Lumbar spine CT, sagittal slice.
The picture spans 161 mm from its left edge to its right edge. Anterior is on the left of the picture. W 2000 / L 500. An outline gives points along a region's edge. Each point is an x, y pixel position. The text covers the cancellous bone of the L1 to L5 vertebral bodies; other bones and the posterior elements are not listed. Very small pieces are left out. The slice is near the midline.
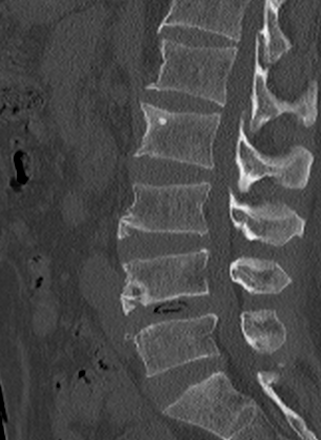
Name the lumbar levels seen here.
L1, L2, L3, L4 and L5.
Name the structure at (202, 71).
The L1 vertebral body.
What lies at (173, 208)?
The L3 vertebral body.
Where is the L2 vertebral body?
Outline 183,113 218,116 210,142 210,168 141,152 151,134 164,131 167,117; outline 144,105 148,105 156,113 158,113 159,126 154,130 151,129 151,122.
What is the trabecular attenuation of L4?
The cancellous bone of L4 measures about 150 HU.